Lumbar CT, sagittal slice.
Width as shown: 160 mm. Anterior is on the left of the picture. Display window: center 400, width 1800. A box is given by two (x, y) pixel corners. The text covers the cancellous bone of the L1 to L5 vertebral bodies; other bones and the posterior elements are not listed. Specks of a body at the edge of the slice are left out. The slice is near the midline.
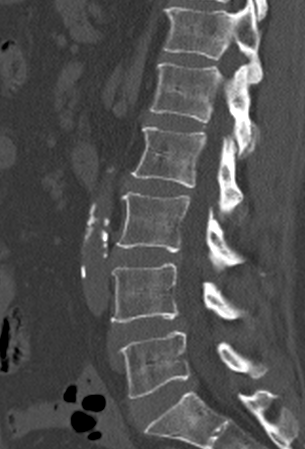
Lumbar vertebral bodies on this slice: L1, L2, L3, L4 and L5. The cancellous bone measures about 160 HU at L1, 150 HU at L2, 140 HU at L3, 150 HU at L4 and 160 HU at L5. The angle between the upper endplate of L1 and the lower endplate of L5 is about 35°.
L1 vertebral body: box (153, 64)-(217, 120).
L2 vertebral body: box (135, 129)-(203, 185).
The L3 vertebral body is at box (121, 193)-(186, 249).
Position of the L4 vertebral body: box (114, 266)-(174, 321).
L5 vertebral body: box (125, 334)-(186, 397).